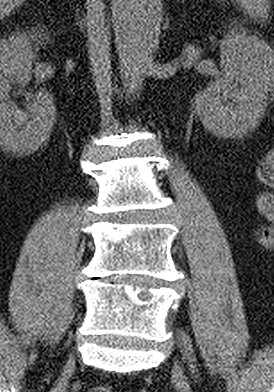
Lumbar spine CT, coronal slice.
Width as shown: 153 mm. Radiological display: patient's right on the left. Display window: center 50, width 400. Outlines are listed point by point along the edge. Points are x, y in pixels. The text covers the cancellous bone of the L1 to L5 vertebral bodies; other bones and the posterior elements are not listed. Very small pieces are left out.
The slice shows the L3, L4 and L5 vertebral bodies.
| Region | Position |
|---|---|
| body of L3 | outline 150,159 161,164 142,167 141,170 152,190 166,200 163,205 103,211 95,207 100,202 103,189 94,174 95,169 127,160 143,162 |
| body of L4 | outline 99,225 113,233 132,227 173,227 168,256 178,276 117,270 90,275 87,271 99,253 97,237 91,230 |
| body of L5 | outline 87,282 122,286 136,293 143,289 171,291 175,302 166,308 160,321 164,339 125,332 82,332 91,314 83,287 |